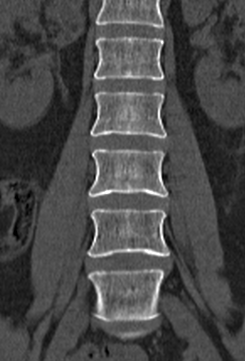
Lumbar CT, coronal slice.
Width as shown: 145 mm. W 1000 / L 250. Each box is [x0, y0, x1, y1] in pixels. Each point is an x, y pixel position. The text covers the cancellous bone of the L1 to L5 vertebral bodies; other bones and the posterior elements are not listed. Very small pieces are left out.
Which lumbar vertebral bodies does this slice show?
L1, L2, L3, L4 and L5.
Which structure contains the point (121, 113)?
The L2 body.
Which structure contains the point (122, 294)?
The L5 body.
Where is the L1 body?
Box [97, 38, 162, 79].
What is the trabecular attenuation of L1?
The cancellous bone of L1 measures about 170 HU.